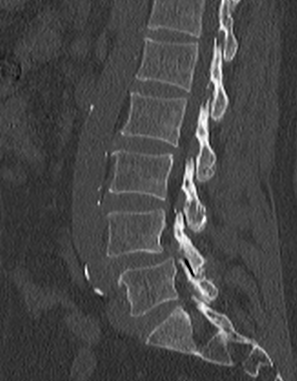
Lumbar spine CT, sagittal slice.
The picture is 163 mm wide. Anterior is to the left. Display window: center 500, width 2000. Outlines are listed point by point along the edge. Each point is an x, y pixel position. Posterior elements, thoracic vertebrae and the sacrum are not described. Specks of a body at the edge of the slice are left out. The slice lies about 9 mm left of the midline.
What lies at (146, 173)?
The L3 body.
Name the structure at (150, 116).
The L2 body.
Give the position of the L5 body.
Outline 168,261 173,264 171,283 176,298 166,298 134,316 128,287 121,285 122,276 129,269.
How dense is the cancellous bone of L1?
Mean attenuation inside L1: about 140 HU.